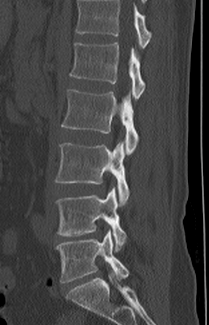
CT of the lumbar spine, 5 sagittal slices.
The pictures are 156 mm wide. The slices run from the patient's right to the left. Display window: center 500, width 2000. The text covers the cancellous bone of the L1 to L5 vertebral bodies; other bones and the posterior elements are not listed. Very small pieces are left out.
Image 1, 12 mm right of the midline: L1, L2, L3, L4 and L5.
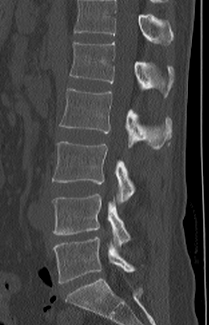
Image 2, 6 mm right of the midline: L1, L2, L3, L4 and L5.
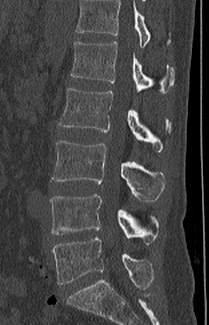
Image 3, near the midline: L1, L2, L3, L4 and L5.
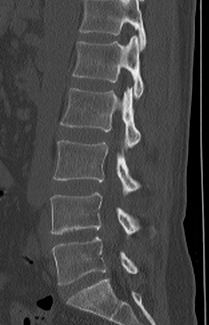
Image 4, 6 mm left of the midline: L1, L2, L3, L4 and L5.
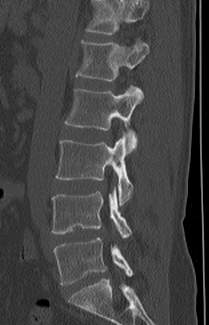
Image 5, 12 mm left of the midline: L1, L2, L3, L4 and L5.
Summary: Trabecular attenuation: 150 HU at L1, 140 HU at L2, 140 HU at L3, 150 HU at L4 and 160 HU at L5. Lordosis from the top of L1 to the bottom of L5 measures about 25°. Inside its endplates, L5 is about 29 mm high at the front, 21 mm centrally and 23 mm at the back. Inside its endplates, L4 is about 28 mm high at the front, 22 mm centrally and 24 mm at the back.